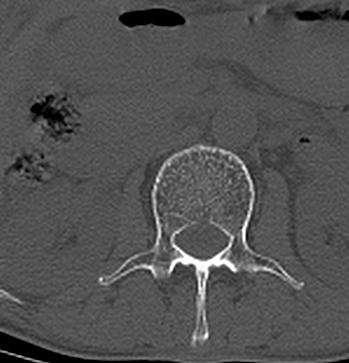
CT of the lumbar spine, transverse slice.
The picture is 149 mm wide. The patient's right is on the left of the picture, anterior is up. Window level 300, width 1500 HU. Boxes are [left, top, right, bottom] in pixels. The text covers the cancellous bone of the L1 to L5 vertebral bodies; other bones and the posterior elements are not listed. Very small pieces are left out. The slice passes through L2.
Findings: The slice cuts through the L2 vertebral body. It measures about 41 mm across and 37 mm from front to back on this slice. The cancellous bone of L2 measures about 90 HU.
L2 body: box [154, 149, 250, 236].